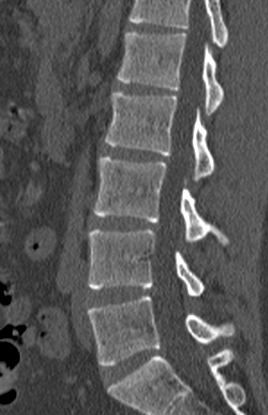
Lumbar spine CT, sagittal slice.
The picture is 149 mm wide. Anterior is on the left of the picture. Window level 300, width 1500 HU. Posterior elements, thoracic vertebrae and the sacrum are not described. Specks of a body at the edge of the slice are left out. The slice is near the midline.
Lumbar vertebral bodies on this slice: L1, L2, L3, L4 and L5. Trabecular attenuation: 200 HU at L1, 200 HU at L2, 180 HU at L3, 180 HU at L4 and 170 HU at L5. The angle between the upper endplate of L1 and the lower endplate of L5 is about 25°. Inside its endplates, L5 is about 32 mm high at the front, 26 mm centrally and 27 mm at the back.